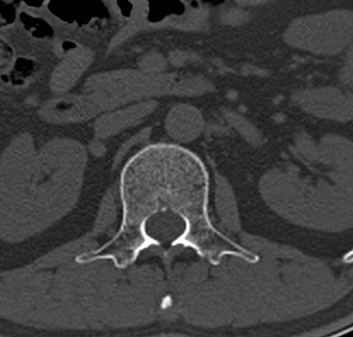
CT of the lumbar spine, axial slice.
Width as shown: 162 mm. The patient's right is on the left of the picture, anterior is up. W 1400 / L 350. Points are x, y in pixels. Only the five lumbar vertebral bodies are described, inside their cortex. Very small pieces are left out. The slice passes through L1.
- The L1 vertebral body is shown.
- The cancellous bone of L1 covers about 10.7 cm² here.
- Mean attenuation inside L1: about 150 HU.
Position of the body of L1: (160, 176).